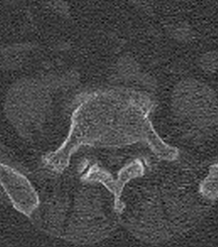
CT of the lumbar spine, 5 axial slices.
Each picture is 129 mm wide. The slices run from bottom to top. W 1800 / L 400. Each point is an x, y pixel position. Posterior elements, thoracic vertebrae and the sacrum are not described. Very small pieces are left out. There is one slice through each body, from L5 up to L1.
Image 1, axial: L5 body at (105, 119).
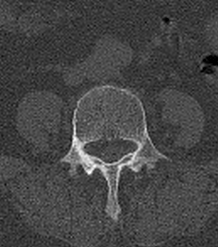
Image 2, axial: L4 body at (106, 112).
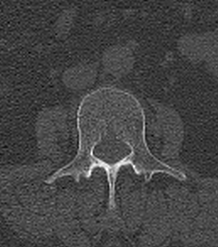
Image 3, axial: L3 body at (104, 111).
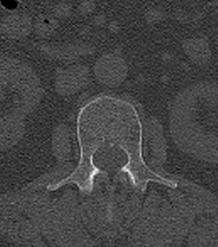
Image 4, axial: L2 body at (107, 119).
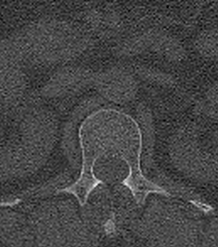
Image 5, axial: L1 body at (108, 132).
Trabecular attenuation: 100 HU at L1, 90 HU at L2, 90 HU at L3, 100 HU at L4 and 100 HU at L5.